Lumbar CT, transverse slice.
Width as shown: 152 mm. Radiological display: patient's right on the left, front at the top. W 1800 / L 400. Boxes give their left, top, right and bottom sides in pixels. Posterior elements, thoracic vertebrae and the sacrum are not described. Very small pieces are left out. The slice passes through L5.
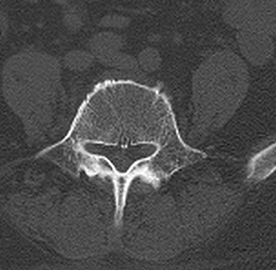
Position of the L5 body: box left=72, top=83, right=182, bottom=153.
The slice cuts through the L5 vertebral body. The cancellous bone of L5 covers about 15.1 cm² here. Mean attenuation inside L5: about 150 HU.